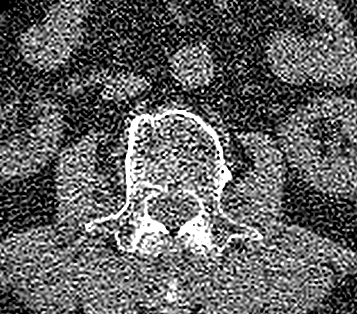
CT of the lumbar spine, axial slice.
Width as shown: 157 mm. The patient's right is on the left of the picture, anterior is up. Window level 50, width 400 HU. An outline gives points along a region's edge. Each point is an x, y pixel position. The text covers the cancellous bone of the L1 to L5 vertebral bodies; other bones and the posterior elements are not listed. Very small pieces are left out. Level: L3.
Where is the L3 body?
Outline 171,112 197,120 218,144 225,179 212,212 205,212 197,197 169,189 147,197 139,210 128,204 136,122.
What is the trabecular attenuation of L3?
Mean attenuation inside L3: about 60 HU.